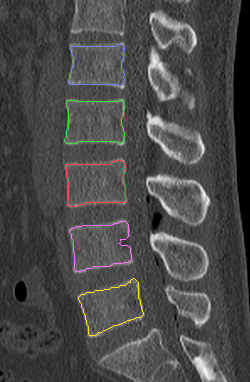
Lumbar spine CT, sagittal slice, with colored outlines.
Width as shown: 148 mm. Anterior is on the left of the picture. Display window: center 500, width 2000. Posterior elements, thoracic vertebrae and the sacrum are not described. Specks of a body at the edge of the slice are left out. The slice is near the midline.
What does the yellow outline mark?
The cancellous bone of the L5 body. The cancellous bone of L5 measures about 190 HU.
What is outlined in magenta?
The cancellous bone of the L4 body.
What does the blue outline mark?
The cancellous bone of the L1 body. Trabecular attenuation at L1 is about 210 HU.
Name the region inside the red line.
The cancellous bone of the L3 body. The cancellous bone of L3 measures about 180 HU.
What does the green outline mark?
The cancellous bone of the L2 body. Trabecular attenuation at L2 is about 180 HU.